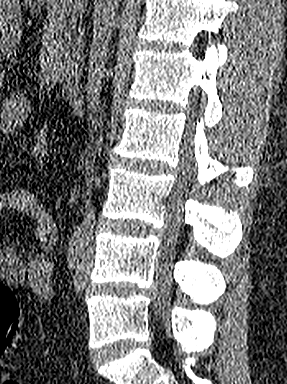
Lumbar spine CT, sagittal slice.
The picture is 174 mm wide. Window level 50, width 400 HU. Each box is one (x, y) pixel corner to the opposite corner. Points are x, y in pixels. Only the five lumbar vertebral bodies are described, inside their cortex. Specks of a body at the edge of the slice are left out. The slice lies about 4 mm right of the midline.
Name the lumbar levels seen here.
L1, L2, L3, L4 and L5.
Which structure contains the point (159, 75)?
The L1 vertebral body.
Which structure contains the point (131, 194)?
The L3 vertebral body.
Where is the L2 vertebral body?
Box (118, 110) to (182, 163).
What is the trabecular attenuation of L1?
Trabecular attenuation at L1 is about 180 HU.